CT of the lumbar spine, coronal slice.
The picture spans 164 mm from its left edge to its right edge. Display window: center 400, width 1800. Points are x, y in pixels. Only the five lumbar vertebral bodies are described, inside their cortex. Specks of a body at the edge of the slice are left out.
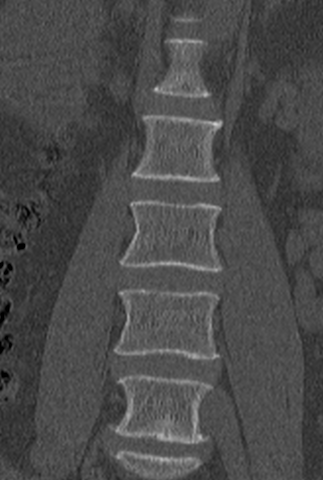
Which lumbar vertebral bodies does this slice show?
L1, L2, L3, L4 and L5.
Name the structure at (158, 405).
The L5 vertebral body.
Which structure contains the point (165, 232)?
The L3 vertebral body.
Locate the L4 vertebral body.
(178, 321).
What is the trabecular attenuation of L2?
Trabecular attenuation at L2 is about 140 HU.